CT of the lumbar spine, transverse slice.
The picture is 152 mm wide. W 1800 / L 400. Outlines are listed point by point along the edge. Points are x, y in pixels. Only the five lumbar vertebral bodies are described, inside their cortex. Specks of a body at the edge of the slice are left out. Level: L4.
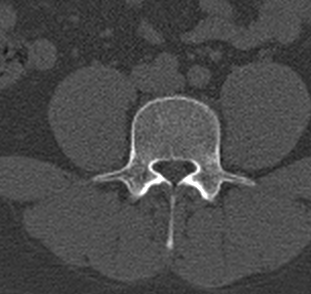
Position of the L4 body: outline 168,99 200,103 216,118 218,144 211,168 184,157 141,163 134,156 138,114 148,104.
The L4 vertebral body is shown. It measures about 41 mm across and 33 mm from front to back on this slice. Mean attenuation inside L4: about 180 HU.